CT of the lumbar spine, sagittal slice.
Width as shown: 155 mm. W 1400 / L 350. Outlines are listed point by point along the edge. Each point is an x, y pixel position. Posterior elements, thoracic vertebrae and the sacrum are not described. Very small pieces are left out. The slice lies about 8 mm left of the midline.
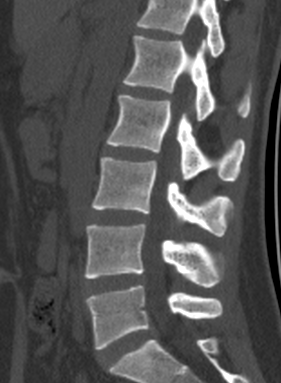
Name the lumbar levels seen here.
L1, L2, L3, L4 and L5.
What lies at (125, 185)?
The body of L3.
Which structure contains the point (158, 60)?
The body of L1.
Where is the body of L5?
Outline 135,288 143,290 141,305 136,308 143,310 145,325 127,328 116,338 97,347 99,338 95,329 95,314 89,300 98,295 123,293.
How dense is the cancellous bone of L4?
Trabecular attenuation at L4 is about 280 HU.